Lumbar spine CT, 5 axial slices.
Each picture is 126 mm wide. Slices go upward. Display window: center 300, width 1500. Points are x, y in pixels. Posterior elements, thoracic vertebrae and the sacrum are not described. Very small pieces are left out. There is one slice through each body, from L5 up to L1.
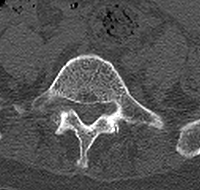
Image 1, axial: body of L5 at (88, 82).
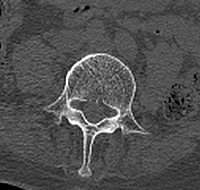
Image 2, axial: body of L4 at (100, 72).
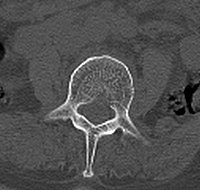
Image 3, axial: body of L3 at (101, 75).
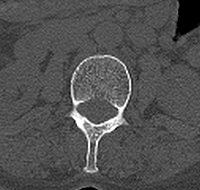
Image 4, axial: body of L2 at (106, 76).
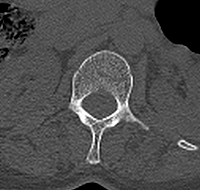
Image 5, axial: body of L1 at (107, 70).
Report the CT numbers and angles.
- Trabecular attenuation: 120 HU at L1, 120 HU at L2, 100 HU at L3, 110 HU at L4 and 140 HU at L5.